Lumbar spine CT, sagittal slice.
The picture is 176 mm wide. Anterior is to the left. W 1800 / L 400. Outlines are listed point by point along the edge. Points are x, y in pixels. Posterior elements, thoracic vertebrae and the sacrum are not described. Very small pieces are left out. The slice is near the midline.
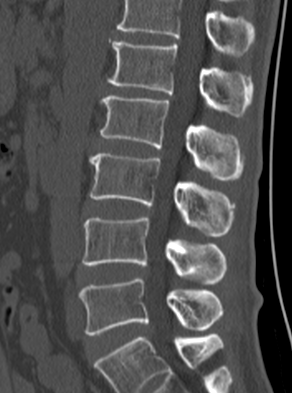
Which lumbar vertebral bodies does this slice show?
L1, L2, L3, L4 and L5.
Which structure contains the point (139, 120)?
The body of L2.
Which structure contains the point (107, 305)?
The body of L5.
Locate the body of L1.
Outline 116,44 140,48 174,48 174,59 169,69 170,91 152,86 117,84 114,81 119,78 120,72 120,49.
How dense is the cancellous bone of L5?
Mean attenuation inside L5: about 110 HU.
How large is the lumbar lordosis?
The angle between the upper endplate of L1 and the lower endplate of L5 is about 25°.